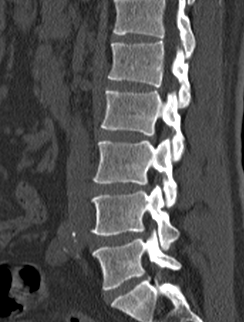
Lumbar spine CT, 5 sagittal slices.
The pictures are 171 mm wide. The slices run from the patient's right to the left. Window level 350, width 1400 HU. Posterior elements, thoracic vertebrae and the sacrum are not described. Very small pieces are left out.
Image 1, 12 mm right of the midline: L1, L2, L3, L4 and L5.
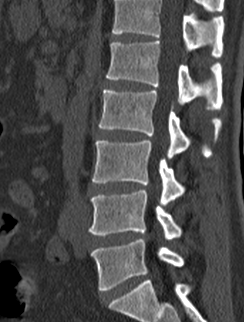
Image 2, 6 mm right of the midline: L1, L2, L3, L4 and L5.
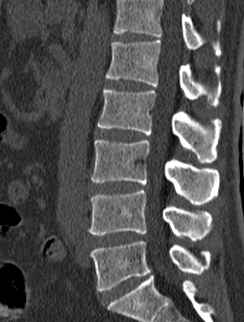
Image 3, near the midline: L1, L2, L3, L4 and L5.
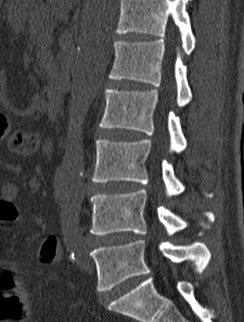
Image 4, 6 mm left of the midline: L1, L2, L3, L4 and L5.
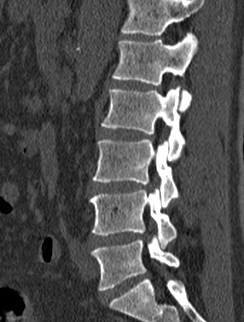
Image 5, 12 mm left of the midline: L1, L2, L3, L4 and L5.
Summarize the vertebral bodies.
Trabecular attenuation: 260 HU at L1, 270 HU at L2, 260 HU at L3, 260 HU at L4 and 280 HU at L5. Lordosis from the top of L1 to the bottom of L5 measures about 20°. Inside its endplates, L4 is about 27 mm high at the front, 24 mm centrally and 28 mm at the back. Inside its endplates, L5 is about 30 mm high at the front, 21 mm centrally and 22 mm at the back.